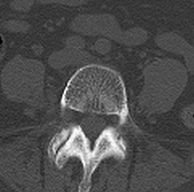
CT of the lumbar spine, 5 transverse slices.
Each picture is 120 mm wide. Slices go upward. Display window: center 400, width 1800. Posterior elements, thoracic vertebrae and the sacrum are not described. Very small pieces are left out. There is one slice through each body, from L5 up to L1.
Image 1, axial: L5, about 180 HU.
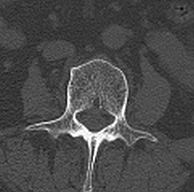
Image 2, axial: L4, about 150 HU.
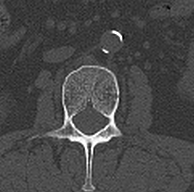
Image 3, axial: L3, about 160 HU.
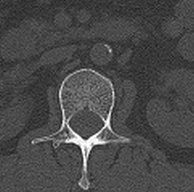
Image 4, axial: L2, about 190 HU.
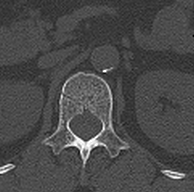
Image 5, axial: L1, about 190 HU.
Summary: Trabecular attenuation: 160 HU at L1, 160 HU at L2, 150 HU at L3, 140 HU at L4 and 160 HU at L5.